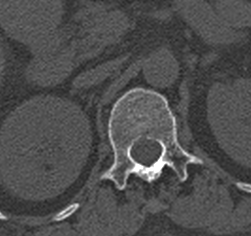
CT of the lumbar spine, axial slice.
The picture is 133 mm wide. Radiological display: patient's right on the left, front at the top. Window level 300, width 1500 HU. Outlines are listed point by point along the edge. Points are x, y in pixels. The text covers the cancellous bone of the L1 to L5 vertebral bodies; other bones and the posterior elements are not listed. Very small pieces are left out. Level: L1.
The L1 vertebral body is shown. It measures about 34 mm across and 33 mm from front to back on this slice.
{"L1 body": "outline 134,90 156,94 166,102 173,119 173,145 142,134 126,152 116,151 111,139 113,111"}